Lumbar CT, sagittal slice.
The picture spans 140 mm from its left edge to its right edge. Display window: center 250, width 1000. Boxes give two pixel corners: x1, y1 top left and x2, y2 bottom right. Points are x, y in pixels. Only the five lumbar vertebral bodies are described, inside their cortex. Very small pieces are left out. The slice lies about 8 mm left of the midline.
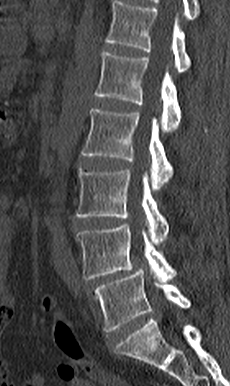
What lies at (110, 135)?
The L2 vertebral body.
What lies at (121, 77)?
The L1 vertebral body.
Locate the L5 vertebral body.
Box x1=99 y1=273 x2=149 y2=329.
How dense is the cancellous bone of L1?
Mean attenuation inside L1: about 140 HU.